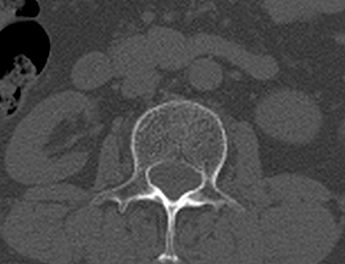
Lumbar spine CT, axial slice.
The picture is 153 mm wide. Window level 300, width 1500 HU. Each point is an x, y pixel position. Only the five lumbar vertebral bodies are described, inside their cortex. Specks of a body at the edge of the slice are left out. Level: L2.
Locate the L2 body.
(179, 129).
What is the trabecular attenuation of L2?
Mean attenuation inside L2: about 60 HU.